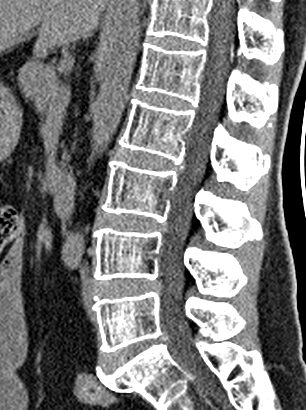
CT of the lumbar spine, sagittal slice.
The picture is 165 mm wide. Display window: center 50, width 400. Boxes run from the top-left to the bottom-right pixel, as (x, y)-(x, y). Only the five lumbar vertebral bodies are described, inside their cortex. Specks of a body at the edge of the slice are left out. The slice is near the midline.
Lumbar vertebral bodies on this slice: L1, L2, L3, L4 and L5. Trabecular attenuation: 100 HU at L1, 100 HU at L2, 100 HU at L3, 110 HU at L4 and 150 HU at L5. Lordosis from the top of L1 to the bottom of L5 measures about 20°.
Body of L1: box (140, 46)-(203, 101).
Position of the body of L2: box (124, 103)-(192, 160).
The body of L3 is at box (105, 162)-(174, 218).
The body of L4 is at box (97, 231)-(159, 277).
Position of the body of L5: box (96, 296)-(157, 350).